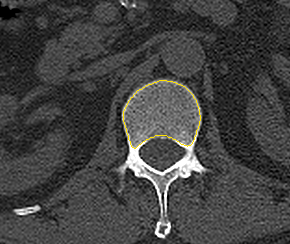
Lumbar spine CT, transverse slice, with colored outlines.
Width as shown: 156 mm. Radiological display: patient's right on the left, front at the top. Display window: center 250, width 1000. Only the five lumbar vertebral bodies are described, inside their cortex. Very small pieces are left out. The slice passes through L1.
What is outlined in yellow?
The L1 vertebral body.